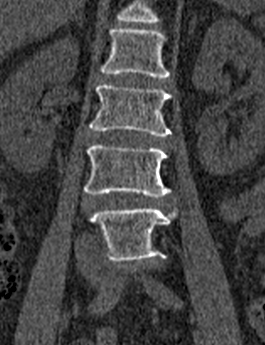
Lumbar CT, coronal slice.
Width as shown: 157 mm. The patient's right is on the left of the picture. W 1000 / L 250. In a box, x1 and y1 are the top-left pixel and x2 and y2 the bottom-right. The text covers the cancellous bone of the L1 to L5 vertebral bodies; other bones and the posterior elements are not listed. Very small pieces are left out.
The slice cuts through L1, L2, L3 and L4. The cancellous bone measures about 120 HU at L1, 140 HU at L2, 120 HU at L3 and 110 HU at L4.
Position of the body of L1: box x1=104 y1=30 x2=166 y2=76.
The body of L2 is at box x1=92 y1=87 x2=166 y2=135.
The body of L3 is at box x1=88 y1=147 x2=163 y2=195.
The body of L4 is at box x1=96 y1=210 x2=163 y2=259.